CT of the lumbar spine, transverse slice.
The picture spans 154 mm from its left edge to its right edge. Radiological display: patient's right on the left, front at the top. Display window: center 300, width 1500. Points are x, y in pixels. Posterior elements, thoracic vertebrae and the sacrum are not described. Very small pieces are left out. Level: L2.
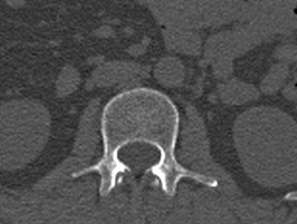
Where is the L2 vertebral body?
(142, 114).
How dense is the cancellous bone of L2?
Trabecular attenuation at L2 is about 130 HU.